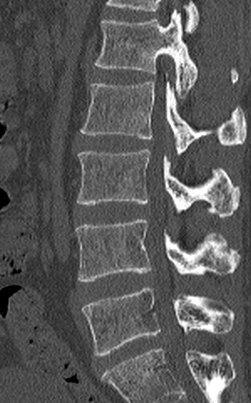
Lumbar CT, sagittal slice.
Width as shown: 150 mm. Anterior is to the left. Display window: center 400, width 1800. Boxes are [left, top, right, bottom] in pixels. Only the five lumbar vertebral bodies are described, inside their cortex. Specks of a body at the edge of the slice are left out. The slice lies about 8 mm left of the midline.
Position of the L1 vertebral body: box [97, 21, 164, 74].
L2 vertebral body: box [82, 83, 152, 137].
Position of the L3 vertebral body: box [78, 151, 147, 203].
Position of the L4 vertebral body: box [78, 220, 147, 280].
Position of the L5 vertebral body: box [83, 290, 158, 354].
Lumbar vertebral bodies on this slice: L1, L2, L3, L4 and L5. Trabecular attenuation: 190 HU at L1, 180 HU at L2, 160 HU at L3, 170 HU at L4 and 150 HU at L5.